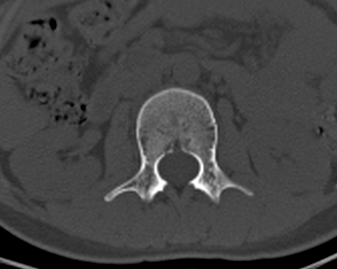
Lumbar CT, axial slice.
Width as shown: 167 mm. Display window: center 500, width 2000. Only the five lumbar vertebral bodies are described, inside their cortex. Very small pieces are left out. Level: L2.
- The slice cuts through the L2 vertebral body.
- It measures about 38 mm across and 36 mm from front to back on this slice.